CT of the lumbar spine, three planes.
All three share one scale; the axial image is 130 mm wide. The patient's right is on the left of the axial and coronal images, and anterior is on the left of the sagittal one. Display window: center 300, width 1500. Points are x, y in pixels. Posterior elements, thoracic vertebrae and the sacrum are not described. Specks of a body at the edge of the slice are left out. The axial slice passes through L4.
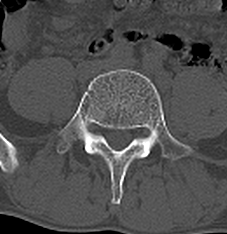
Image 1, axial: L4 body at (121, 99).
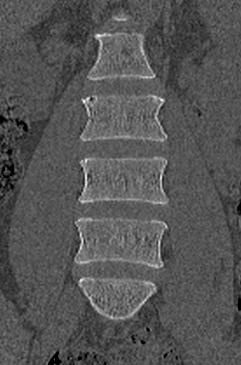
Image 2, coronal: L1 body at (120, 55); L2 body at (111, 116); L3 body at (106, 179); L4 body at (112, 238); L5 body at (115, 298).
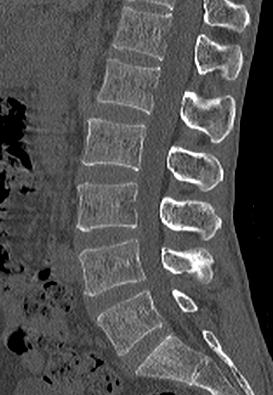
Image 3, sagittal: L1 body at (125, 84); L2 body at (109, 143); L3 body at (100, 204); L4 body at (105, 267); L5 body at (125, 323).
The cancellous bone measures about 150 HU at L1, 150 HU at L2, 150 HU at L3, 160 HU at L4 and 180 HU at L5. Lordosis from the top of L1 to the bottom of L5 measures about 45°. Inside its endplates, L1 is about 24 mm high at the front, 22 mm centrally and 26 mm at the back. Heights of L3 within the cortex: about 24 mm anterior, 23 mm central, 25 mm posterior.